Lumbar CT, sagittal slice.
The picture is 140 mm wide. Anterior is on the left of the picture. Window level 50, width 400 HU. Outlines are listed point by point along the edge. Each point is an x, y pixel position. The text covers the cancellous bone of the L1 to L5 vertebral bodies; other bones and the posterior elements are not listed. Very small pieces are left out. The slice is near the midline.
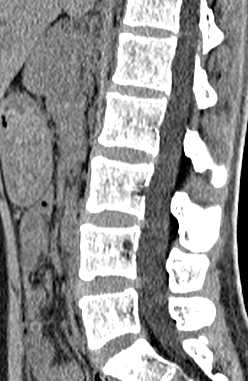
The slice shows the L1, L2, L3, L4 and L5 vertebral bodies. The cancellous bone measures about 190 HU at L1, 200 HU at L2, 200 HU at L3, 200 HU at L4 and 230 HU at L5. Lordosis from the top of L1 to the bottom of L5 measures about 25°. Heights of L3 within the cortex: about 28 mm anterior, 25 mm central, 28 mm posterior.
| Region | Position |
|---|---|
| L1 body | outline (122, 35) (146, 40) (172, 38) (175, 41) (168, 65) (167, 90) (158, 86) (116, 80) (120, 69) |
| L2 body | outline (110, 95) (130, 100) (164, 101) (156, 130) (155, 152) (146, 148) (124, 147) (100, 141) (107, 128) |
| L3 body | outline (95, 159) (150, 164) (141, 194) (141, 214) (136, 210) (90, 208) |
| L4 body | outline (85, 226) (94, 230) (136, 230) (132, 276) (127, 272) (81, 274) |
| L5 body | outline (127, 292) (136, 296) (133, 309) (137, 321) (136, 330) (116, 332) (91, 347) (86, 312) (81, 303) (90, 297) (126, 295) |